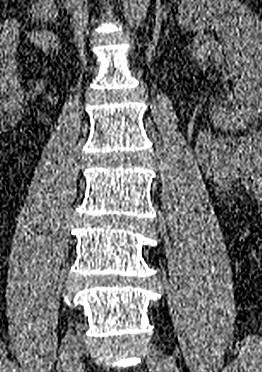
Lumbar spine CT, coronal slice.
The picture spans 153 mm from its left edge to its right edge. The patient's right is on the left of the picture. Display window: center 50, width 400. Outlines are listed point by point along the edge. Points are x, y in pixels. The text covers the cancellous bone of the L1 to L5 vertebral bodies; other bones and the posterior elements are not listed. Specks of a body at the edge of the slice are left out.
- The slice shows the L1, L2, L3, L4 and L5 vertebral bodies.
- Trabecular attenuation: 120 HU at L2, 140 HU at L3, 150 HU at L4 and 160 HU at L5.
L1 vertebral body: outline 106,46 121,46 123,49 116,54 114,62 121,67 127,78 133,82 131,87 109,87 103,89 97,86 97,82 106,72 109,64 104,54 101,53 101,49.
L2 vertebral body: outline 129,104 143,106 138,122 148,146 143,149 89,150 87,148 94,131 94,118 90,108.
The L3 vertebral body is at outline 91,168 150,170 153,178 148,186 148,199 155,215 84,213 81,210 86,202 89,186 86,171.
The L4 vertebral body is at outline 80,229 111,229 145,239 137,251 147,275 116,270 77,272.
L5 vertebral body: outline 99,289 135,289 148,292 154,299 147,301 142,314 145,323 149,326 147,332 92,335 94,325 89,307 86,303 77,303 77,297 85,291.